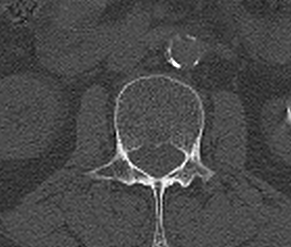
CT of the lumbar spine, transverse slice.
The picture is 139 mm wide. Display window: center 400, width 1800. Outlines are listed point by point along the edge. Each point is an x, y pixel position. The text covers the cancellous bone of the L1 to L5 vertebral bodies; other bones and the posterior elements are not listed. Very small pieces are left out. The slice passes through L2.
Position of the L2 body: outline 152,76 171,78 197,94 203,124 191,153 170,143 147,143 127,151 120,146 117,99 135,80.
- The L2 vertebral body is shown.
- It measures about 41 mm across and 36 mm from front to back on this slice.
- Trabecular attenuation at L2 is about 60 HU.